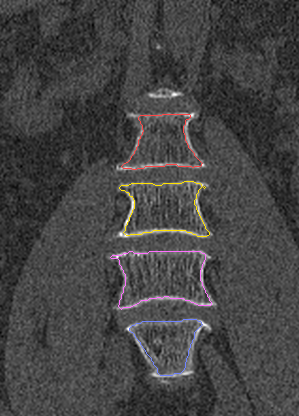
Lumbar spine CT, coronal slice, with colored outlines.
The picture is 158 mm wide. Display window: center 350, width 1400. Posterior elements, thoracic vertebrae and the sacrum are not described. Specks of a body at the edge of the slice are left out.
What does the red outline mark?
The cancellous bone of the L2 body. Mean attenuation inside L2: about 40 HU.
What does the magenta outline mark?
The cancellous bone of the L4 body.
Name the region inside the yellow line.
The L3 body. Mean attenuation inside L3: about 60 HU.
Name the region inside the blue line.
The L5 body.